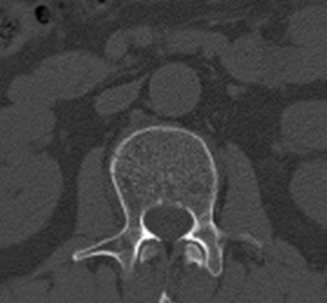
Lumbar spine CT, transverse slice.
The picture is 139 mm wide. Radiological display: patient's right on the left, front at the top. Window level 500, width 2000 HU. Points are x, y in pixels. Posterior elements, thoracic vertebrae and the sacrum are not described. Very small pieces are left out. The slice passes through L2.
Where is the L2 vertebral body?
(158, 163).
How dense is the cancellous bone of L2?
The cancellous bone of L2 measures about 100 HU.